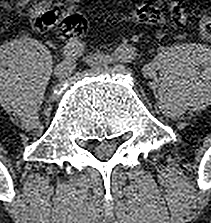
Lumbar spine CT, 5 axial slices.
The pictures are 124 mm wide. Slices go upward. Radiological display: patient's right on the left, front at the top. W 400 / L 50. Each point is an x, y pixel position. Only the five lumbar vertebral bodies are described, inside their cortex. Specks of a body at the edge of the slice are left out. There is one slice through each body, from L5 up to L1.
Image 1, axial: body of L5 at (102, 108).
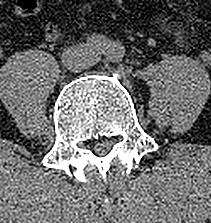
Image 2, axial: body of L4 at (90, 106).
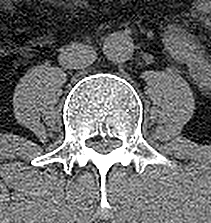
Image 3, axial: body of L3 at (103, 103).
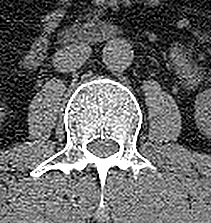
Image 4, axial: body of L2 at (103, 108).
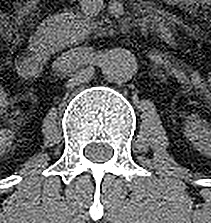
Image 5, axial: body of L1 at (99, 113).
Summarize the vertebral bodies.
The cancellous bone measures about 160 HU at L1, 150 HU at L2, 140 HU at L3, 150 HU at L4 and 160 HU at L5.